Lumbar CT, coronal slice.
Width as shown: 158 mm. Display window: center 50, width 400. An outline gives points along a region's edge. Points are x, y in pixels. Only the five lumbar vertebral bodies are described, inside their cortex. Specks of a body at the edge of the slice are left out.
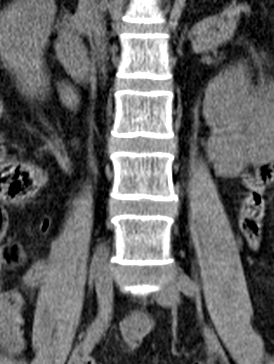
L1 vertebral body: outline (126, 36) (165, 37) (162, 50) (168, 76) (123, 76) (128, 56).
Position of the L2 vertebral body: outline (122, 93) (169, 94) (167, 123) (170, 135) (116, 135) (120, 111) (118, 95).
The L3 vertebral body is at outline (118, 154) (169, 156) (168, 172) (172, 199) (115, 196) (118, 167) (114, 157).
Position of the L4 vertebral body: outline (120, 217) (168, 219) (165, 234) (167, 261) (135, 264) (121, 262) (121, 234) (116, 222).
The slice cuts through L1, L2, L3 and L4. The cancellous bone measures about 160 HU at L1, 130 HU at L2, 130 HU at L3 and 110 HU at L4.